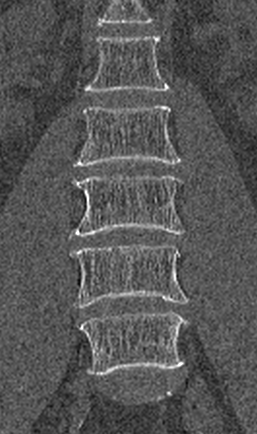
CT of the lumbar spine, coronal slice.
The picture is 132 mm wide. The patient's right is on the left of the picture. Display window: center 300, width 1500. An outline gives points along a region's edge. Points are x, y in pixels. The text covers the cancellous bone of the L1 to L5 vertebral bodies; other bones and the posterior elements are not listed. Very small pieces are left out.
The slice shows the L1, L2, L3, L4 and L5 vertebral bodies.
Body of L1: outline 101,38 154,38 153,62 165,88 91,89 104,62.
Position of the body of L2: outline 91,108 166,108 165,136 178,161 125,157 84,165 83,153 91,137 87,110.
Position of the body of L3: outline 103,178 178,180 171,206 182,232 144,225 114,225 80,235 79,229 89,213 89,196 79,183.
Position of the body of L4: outline 158,246 176,250 172,274 185,303 159,293 121,293 76,306 85,283 85,269 74,252.
Body of L5: outline 160,314 180,318 172,343 178,362 175,367 125,363 93,372 95,348 83,329 85,322.